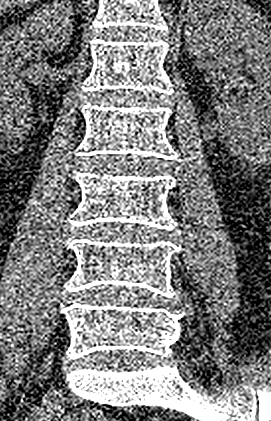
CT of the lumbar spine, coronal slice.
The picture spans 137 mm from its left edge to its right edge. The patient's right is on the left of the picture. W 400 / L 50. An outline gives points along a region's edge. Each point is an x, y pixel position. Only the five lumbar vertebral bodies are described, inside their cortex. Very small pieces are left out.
Body of L1: outline 94,43 110,45 157,45 163,43 165,49 161,57 161,70 171,86 171,92 135,86 84,88 96,69.
The body of L2 is at outline 89,106 124,112 167,110 169,113 162,131 173,157 133,152 80,155 78,150 88,136 88,119 84,109.
Body of L3: outline 79,175 116,179 171,179 163,197 163,207 173,226 168,228 130,219 97,219 74,223 72,218 84,201 84,188 78,180.
The body of L4 is at outline 75,242 123,246 171,244 175,248 167,258 167,286 171,295 150,286 123,282 93,282 70,289 68,285 80,268 78,251 72,247.
Body of L5: outline 73,307 165,311 175,319 177,331 164,353 140,347 94,347 73,357 69,353 74,330 66,313.
Findings: Lumbar vertebral bodies on this slice: L1, L2, L3, L4 and L5. Trabecular attenuation: 120 HU at L1, 130 HU at L2, 100 HU at L3, 100 HU at L4 and 130 HU at L5.